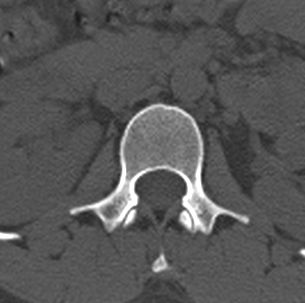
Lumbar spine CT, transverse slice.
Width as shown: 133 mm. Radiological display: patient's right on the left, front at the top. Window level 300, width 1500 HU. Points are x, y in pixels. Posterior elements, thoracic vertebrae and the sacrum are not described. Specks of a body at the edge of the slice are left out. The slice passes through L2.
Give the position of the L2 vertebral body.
(160, 137).
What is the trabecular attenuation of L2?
Mean attenuation inside L2: about 230 HU.